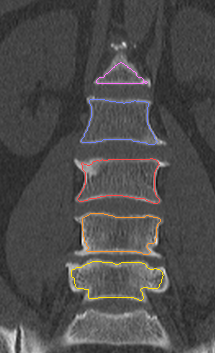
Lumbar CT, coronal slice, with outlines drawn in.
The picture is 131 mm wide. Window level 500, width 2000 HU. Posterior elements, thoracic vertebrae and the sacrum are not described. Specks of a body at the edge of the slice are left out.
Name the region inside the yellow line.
The L5 body.
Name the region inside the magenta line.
The L1 body.
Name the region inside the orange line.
The cancellous bone of the L4 body.
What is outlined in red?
The L3 body. Mean attenuation inside L3: about 180 HU.
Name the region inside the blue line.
The L2 body. The cancellous bone of L2 measures about 140 HU.